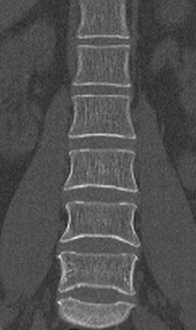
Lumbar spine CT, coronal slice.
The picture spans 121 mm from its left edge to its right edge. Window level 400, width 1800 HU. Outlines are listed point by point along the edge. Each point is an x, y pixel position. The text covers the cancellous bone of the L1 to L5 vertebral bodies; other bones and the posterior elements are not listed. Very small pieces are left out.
Lumbar vertebral bodies on this slice: L1, L2, L3, L4 and L5. Trabecular attenuation: 140 HU at L1, 180 HU at L2, 180 HU at L3, 170 HU at L4 and 190 HU at L5.
L1 body: outline 81,46 89,48 126,46 128,48 126,73 129,85 124,87 92,82 77,85 76,80 81,68 79,51.
The L2 body is at outline 76,97 127,98 133,138 116,134 71,137 76,121.
Position of the L3 body: outline 74,151 132,152 131,172 136,189 85,184 66,190 72,175.
L4 body: outline 70,203 132,203 135,207 131,226 138,245 114,234 80,234 63,242 71,221.
The L5 body is at outline 63,253 135,255 130,275 132,294 114,286 86,283 80,283 62,291 61,283 65,273 61,257.